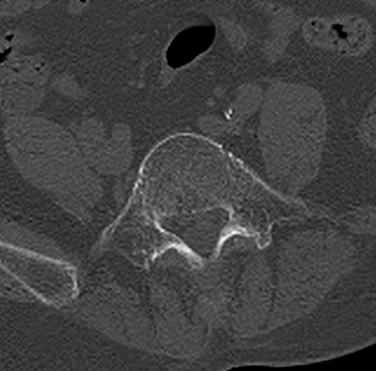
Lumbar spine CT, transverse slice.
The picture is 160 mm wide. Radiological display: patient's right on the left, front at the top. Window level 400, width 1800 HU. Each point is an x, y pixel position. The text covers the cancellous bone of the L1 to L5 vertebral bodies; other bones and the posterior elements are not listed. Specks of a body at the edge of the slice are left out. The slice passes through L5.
The slice cuts through the L5 vertebral body. It measures about 54 mm across and 38 mm from front to back on this slice. Mean attenuation inside L5: about 60 HU.
Body of L5: (184, 173).